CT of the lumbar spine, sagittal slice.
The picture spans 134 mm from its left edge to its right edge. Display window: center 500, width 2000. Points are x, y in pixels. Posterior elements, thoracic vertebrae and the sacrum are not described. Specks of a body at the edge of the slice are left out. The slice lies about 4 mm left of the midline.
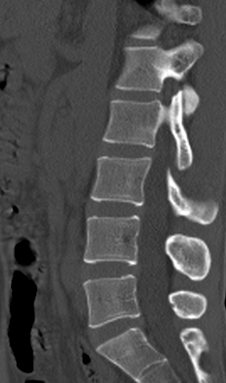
The slice cuts through L1, L2, L3, L4 and L5. Lordosis from the top of L1 to the bottom of L5 measures about 15°.
Body of L1: (143, 73).
The body of L2 is at (133, 123).
The body of L3 is at (117, 179).
The body of L4 is at (114, 239).
The body of L5 is at (106, 298).